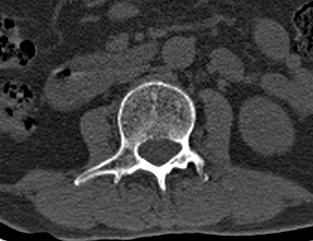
Lumbar CT, transverse slice.
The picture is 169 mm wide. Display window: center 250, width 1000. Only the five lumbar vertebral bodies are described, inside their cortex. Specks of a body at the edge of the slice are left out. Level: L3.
The L3 vertebral body is shown. Here it is about 39 mm across and 34 mm from front to back. Trabecular attenuation at L3 is about 130 HU.